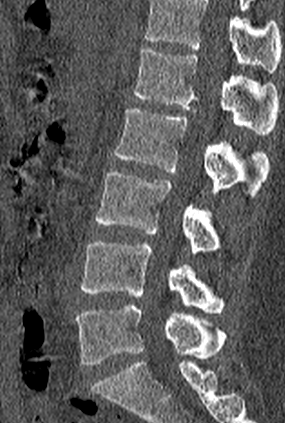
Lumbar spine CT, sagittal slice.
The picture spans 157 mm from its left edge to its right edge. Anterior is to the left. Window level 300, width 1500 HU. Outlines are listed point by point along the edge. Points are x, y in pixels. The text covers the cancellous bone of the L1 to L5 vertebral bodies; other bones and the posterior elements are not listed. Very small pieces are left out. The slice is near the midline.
The slice cuts through L1, L2, L3, L4 and L5. Trabecular attenuation: 260 HU at L1, 240 HU at L2, 250 HU at L3, 230 HU at L4 and 240 HU at L5. The angle between the upper endplate of L1 and the lower endplate of L5 is about 25°. Inside its endplates, L1 is about 27 mm high at the front, 25 mm centrally and 26 mm at the back.
L1 vertebral body: outline 144,50 157,56 195,58 192,76 183,81 193,92 188,101 144,100 137,93.
L2 vertebral body: outline 129,110 150,116 185,118 181,136 174,144 176,159 172,170 162,165 118,156.
The L3 vertebral body is at outline 109,174 168,185 167,193 154,208 156,224 153,232 140,225 106,225 98,221.
L4 vertebral body: outline 98,243 147,249 143,266 127,271 143,278 139,294 132,290 83,290 88,251.
Position of the L5 vertebral body: outline 129,308 139,310 136,332 141,350 112,352 97,363 83,364 78,319 84,313 123,312.